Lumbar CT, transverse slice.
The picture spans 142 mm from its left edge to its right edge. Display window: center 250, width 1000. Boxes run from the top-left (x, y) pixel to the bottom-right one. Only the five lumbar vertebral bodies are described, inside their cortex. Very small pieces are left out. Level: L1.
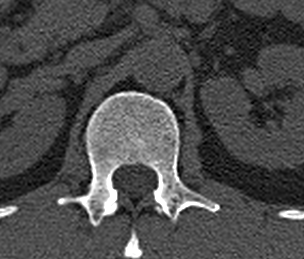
The slice cuts through the L1 vertebral body. It measures about 41 mm across and 37 mm from front to back on this slice.
The body of L1 is at box (89, 95) to (177, 175).